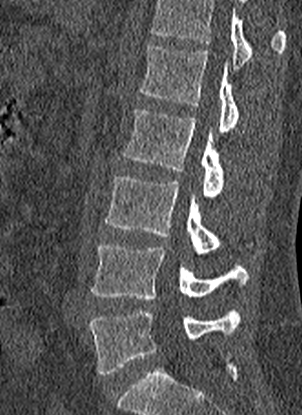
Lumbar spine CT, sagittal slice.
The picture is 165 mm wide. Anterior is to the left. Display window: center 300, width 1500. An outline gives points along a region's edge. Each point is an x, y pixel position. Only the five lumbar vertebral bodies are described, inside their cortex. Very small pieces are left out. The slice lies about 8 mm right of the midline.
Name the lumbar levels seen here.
L1, L2, L3, L4 and L5.
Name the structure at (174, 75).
The L1 body.
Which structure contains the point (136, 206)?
The L3 body.
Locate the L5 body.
Outline 141,311 151,315 148,334 153,351 131,357 107,374 101,374 100,353 93,322 96,319 131,319.
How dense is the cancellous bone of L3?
Trabecular attenuation at L3 is about 190 HU.